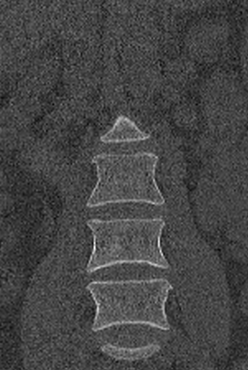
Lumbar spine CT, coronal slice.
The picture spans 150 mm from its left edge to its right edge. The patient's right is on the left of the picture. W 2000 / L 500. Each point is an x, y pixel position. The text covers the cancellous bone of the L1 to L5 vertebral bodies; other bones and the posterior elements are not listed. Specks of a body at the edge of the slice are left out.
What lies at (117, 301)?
The L5 body.
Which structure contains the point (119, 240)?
The L4 body.
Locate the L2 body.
(124, 131).
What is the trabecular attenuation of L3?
Trabecular attenuation at L3 is about 170 HU.